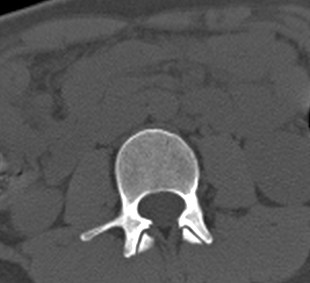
Lumbar spine CT, axial slice.
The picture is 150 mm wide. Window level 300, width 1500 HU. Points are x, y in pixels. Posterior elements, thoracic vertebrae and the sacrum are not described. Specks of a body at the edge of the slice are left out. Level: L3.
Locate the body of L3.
(154, 160).
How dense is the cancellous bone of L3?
The cancellous bone of L3 measures about 290 HU.